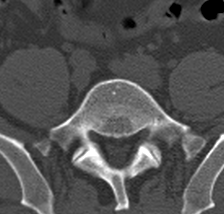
Lumbar spine CT, 5 axial slices.
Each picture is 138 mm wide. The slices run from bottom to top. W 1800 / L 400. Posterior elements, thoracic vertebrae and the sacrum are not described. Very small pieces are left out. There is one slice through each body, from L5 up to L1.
Image 1, axial: L5, about 300 HU.
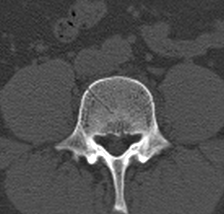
Image 2, axial: L4, about 260 HU.
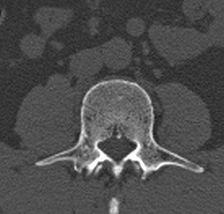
Image 3, axial: L3, about 250 HU.
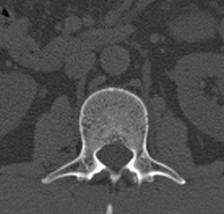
Image 4, axial: L2, about 260 HU.
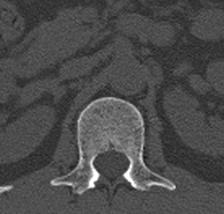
Image 5, axial: L1, about 270 HU.
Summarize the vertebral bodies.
Trabecular attenuation: 260 HU at L1, 270 HU at L2, 260 HU at L3, 260 HU at L4 and 280 HU at L5.